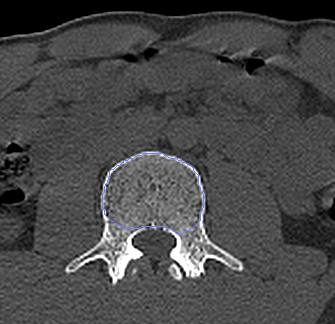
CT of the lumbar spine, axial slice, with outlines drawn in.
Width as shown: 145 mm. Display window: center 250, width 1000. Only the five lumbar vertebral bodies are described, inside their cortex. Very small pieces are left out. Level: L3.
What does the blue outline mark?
The body of L3. Mean attenuation inside L3: about 170 HU.